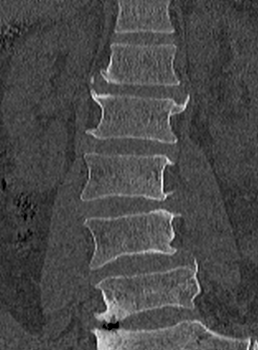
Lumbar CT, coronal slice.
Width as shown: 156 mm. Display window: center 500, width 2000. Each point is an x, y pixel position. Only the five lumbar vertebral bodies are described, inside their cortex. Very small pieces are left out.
L1 vertebral body: (130, 64).
Position of the L2 vertebral body: (122, 117).
L3 vertebral body: (109, 175).
L4 vertebral body: (124, 235).
L5 vertebral body: (129, 294).
The slice cuts through L1, L2, L3, L4 and L5.